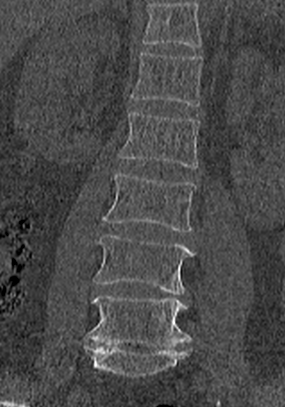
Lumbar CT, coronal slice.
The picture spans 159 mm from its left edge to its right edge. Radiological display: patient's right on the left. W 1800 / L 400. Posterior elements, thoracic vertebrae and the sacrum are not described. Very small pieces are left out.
Lumbar vertebral bodies on this slice: L1, L2, L3, L4 and L5. The cancellous bone measures about 80 HU at L1, 100 HU at L2, 90 HU at L3, 90 HU at L4 and 110 HU at L5.